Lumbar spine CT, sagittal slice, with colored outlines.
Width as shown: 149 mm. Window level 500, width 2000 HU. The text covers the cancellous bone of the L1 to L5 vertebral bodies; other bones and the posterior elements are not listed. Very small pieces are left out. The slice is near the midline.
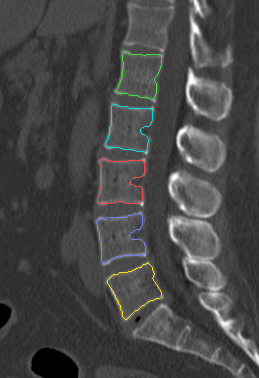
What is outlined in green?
The body of L1. The cancellous bone of L1 measures about 160 HU.
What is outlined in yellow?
The body of L5. Trabecular attenuation at L5 is about 140 HU.
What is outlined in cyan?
The cancellous bone of the body of L2.
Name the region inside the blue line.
The cancellous bone of the body of L4.
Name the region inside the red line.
The body of L3.